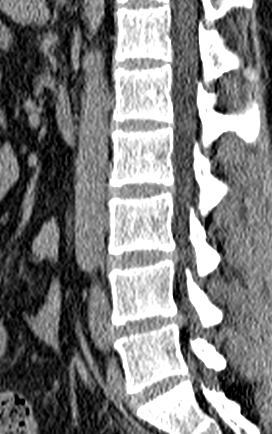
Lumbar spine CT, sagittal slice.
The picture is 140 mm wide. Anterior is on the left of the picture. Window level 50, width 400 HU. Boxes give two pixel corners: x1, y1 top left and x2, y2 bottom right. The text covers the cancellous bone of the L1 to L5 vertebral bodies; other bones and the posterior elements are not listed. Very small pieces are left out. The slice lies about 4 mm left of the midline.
The slice shows the L1, L2, L3, L4 and L5 vertebral bodies. Trabecular attenuation: 200 HU at L1, 200 HU at L2, 180 HU at L3, 190 HU at L4 and 200 HU at L5. Lordosis from the top of L1 to the bottom of L5 measures about 15°. Heights of L2 within the cortex: about 26 mm anterior, 25 mm central, 27 mm posterior.
{"body of L1": "box x1=116 y1=68 x2=171 y2=122", "body of L2": "box x1=112 y1=130 x2=171 y2=184", "body of L3": "box x1=111 y1=194 x2=172 y2=252", "body of L4": "box x1=112 y1=262 x2=173 y2=312", "body of L5": "box x1=118 y1=328 x2=184 y2=392"}